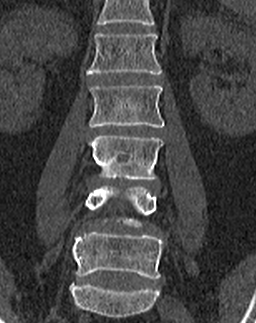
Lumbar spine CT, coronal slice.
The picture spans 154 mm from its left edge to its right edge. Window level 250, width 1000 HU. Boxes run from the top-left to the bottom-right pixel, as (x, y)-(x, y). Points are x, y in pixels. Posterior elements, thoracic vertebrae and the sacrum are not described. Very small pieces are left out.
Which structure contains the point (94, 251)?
The body of L5.
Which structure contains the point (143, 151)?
The body of L3.
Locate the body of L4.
Box (92, 192)-(104, 205); box (130, 190)-(154, 212).